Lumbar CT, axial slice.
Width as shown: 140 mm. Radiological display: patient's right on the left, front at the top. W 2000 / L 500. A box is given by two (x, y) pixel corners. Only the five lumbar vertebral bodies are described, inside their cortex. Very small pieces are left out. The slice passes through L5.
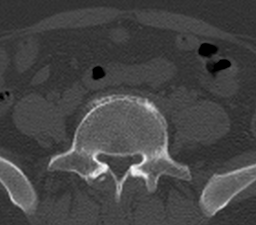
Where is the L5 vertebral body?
Box (75, 99)-(165, 156).
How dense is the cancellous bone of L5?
Trabecular attenuation at L5 is about 220 HU.